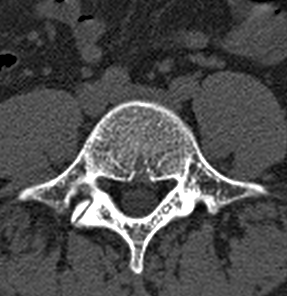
CT of the lumbar spine, transverse slice.
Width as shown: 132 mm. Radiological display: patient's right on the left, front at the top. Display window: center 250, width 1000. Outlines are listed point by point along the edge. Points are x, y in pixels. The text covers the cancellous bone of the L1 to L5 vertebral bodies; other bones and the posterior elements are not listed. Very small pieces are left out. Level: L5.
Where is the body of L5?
Outline (130, 106) (164, 110) (182, 124) (202, 161) (194, 178) (155, 178) (148, 168) (116, 178) (86, 173) (79, 167) (102, 121).
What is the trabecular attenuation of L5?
Trabecular attenuation at L5 is about 220 HU.